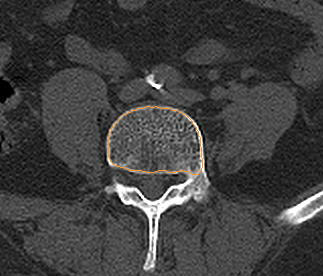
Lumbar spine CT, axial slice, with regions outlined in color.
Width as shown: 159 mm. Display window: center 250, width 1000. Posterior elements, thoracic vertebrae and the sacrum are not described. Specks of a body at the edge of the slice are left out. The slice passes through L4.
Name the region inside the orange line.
The cancellous bone of the body of L4.